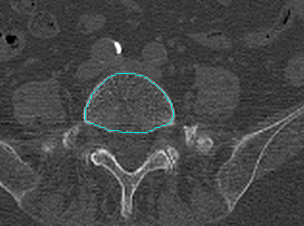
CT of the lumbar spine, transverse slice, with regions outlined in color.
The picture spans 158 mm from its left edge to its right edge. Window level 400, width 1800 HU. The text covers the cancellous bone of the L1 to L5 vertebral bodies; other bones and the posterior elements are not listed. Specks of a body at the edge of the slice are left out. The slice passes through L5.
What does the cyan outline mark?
The body of L5.